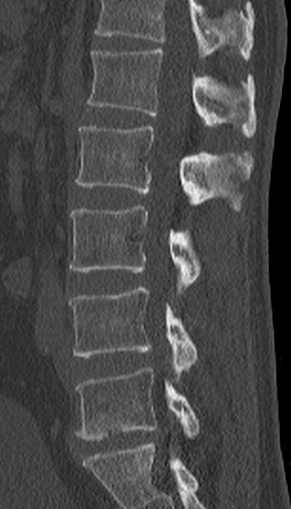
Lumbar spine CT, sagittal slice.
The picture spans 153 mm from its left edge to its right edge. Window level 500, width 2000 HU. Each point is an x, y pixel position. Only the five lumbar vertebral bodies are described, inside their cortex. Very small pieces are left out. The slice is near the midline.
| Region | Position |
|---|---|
| L1 body | (128, 79) |
| L2 body | (108, 156) |
| L3 body | (101, 236) |
| L4 body | (102, 321) |
| L5 body | (121, 402) |
The slice cuts through L1, L2, L3, L4 and L5. The angle from the top of L1 to the bottom of L5 measures less than 10°.